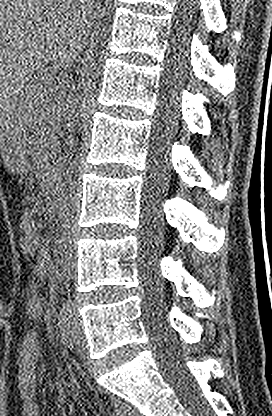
Lumbar CT, sagittal slice.
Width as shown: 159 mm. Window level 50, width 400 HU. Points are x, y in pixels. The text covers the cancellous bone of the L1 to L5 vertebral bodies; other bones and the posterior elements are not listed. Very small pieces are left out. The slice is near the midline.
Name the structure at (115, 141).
The L2 body.
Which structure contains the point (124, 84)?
The L1 body.
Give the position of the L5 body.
(106, 326).
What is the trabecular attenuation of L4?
Mean attenuation inside L4: about 160 HU.